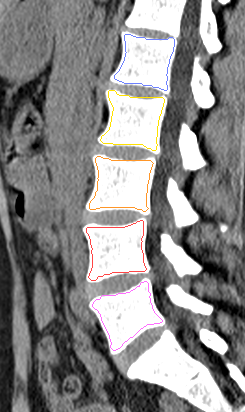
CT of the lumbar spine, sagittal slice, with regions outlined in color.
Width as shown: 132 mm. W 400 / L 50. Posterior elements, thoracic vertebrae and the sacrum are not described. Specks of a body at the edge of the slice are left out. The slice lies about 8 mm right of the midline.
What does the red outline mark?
The cancellous bone of the body of L4.
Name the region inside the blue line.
The body of L1.
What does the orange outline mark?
The cancellous bone of the body of L3.
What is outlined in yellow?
The body of L2.
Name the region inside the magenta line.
The body of L5.